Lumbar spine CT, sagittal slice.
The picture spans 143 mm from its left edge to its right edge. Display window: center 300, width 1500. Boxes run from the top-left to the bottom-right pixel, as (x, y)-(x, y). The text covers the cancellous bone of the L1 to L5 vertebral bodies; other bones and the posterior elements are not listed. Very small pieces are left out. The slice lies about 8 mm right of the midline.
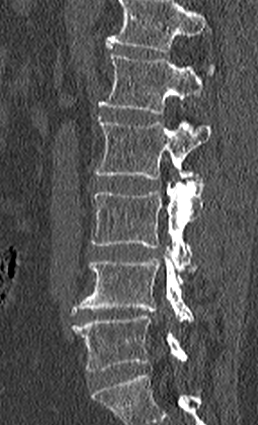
Findings: Lumbar vertebral bodies on this slice: L1, L2, L3, L4 and L5.
The L1 body is at box (106, 55)-(174, 113).
L2 body: box (98, 124)-(165, 178).
L3 body: box (95, 194)-(158, 246).
L4 body: box (89, 260)-(156, 307).
L5 body: box (80, 318)-(147, 372).